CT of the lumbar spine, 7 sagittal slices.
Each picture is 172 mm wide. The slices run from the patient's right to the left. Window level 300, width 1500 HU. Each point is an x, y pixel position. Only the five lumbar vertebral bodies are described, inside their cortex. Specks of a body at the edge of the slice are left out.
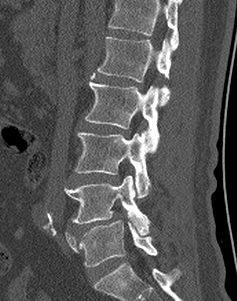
Image 1, 12 mm right of the midline: L1 vertebral body at (125, 58); L2 vertebral body at (116, 105); L3 vertebral body at (102, 153); L4 vertebral body at (97, 200); L5 vertebral body at (102, 242).
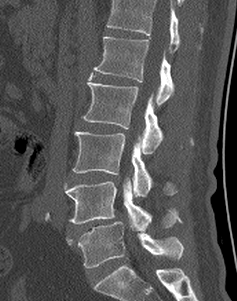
Image 2, 8 mm right of the midline: L1 vertebral body at (122, 57); L2 vertebral body at (110, 104); L3 vertebral body at (97, 152); L4 vertebral body at (93, 201); L5 vertebral body at (104, 242).
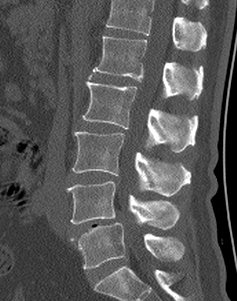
Image 3, 4 mm right of the midline: L1 vertebral body at (121, 57); L2 vertebral body at (109, 104); L3 vertebral body at (96, 152); L4 vertebral body at (90, 201); L5 vertebral body at (103, 243).
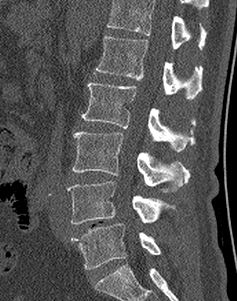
Image 4, near the midline: L1 vertebral body at (121, 57); L2 vertebral body at (107, 103); L3 vertebral body at (96, 151); L4 vertebral body at (90, 202); L5 vertebral body at (104, 243).
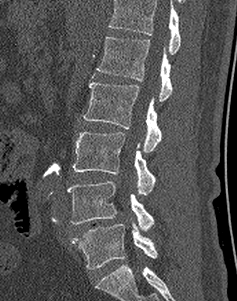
Image 5, 4 mm left of the midline: L1 vertebral body at (123, 57); L2 vertebral body at (112, 104); L3 vertebral body at (94, 151); L4 vertebral body at (90, 202); L5 vertebral body at (102, 244).
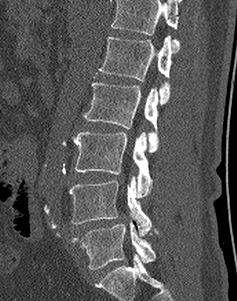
Image 6, 8 mm left of the midline: L1 vertebral body at (129, 58); L2 vertebral body at (117, 104); L3 vertebral body at (104, 152); L4 vertebral body at (90, 202); L5 vertebral body at (103, 245).
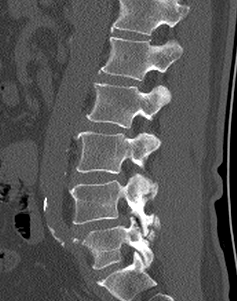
Image 7, 12 mm left of the midline: L1 vertebral body at (131, 58); L2 vertebral body at (115, 104); L3 vertebral body at (100, 151); L4 vertebral body at (93, 202); L5 vertebral body at (105, 242).
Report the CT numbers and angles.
The cancellous bone measures about 160 HU at L1, 170 HU at L2, 170 HU at L3, 180 HU at L4 and 210 HU at L5. The angle between the upper endplate of L1 and the lower endplate of L5 is about 25°. Heights of L5 within the cortex: about 24 mm anterior, 23 mm central, 24 mm posterior. Heights of L2 within the cortex: about 27 mm anterior, 25 mm central, 29 mm posterior.